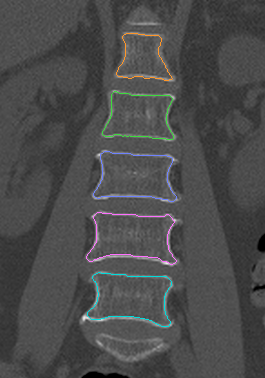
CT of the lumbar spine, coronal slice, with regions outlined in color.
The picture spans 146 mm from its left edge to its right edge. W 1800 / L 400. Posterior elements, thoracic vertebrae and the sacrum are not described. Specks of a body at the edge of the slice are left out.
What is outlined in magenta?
The L4 vertebral body. Trabecular attenuation at L4 is about 100 HU.
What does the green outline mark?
The cancellous bone of the L2 vertebral body. Mean attenuation inside L2: about 120 HU.
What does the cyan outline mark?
The cancellous bone of the L5 vertebral body. The cancellous bone of L5 measures about 120 HU.
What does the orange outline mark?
The cancellous bone of the L1 vertebral body.
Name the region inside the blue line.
The L3 vertebral body. Trabecular attenuation at L3 is about 100 HU.